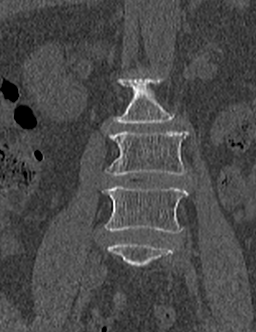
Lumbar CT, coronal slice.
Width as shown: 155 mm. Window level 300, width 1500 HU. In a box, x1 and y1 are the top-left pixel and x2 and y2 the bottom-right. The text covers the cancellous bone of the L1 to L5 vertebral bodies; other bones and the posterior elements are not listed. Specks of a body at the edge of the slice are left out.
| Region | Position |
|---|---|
| body of L2 | box x1=121 y1=95 x2=169 y2=122 |
| body of L3 | box x1=110 y1=135 x2=184 y2=174 |
| body of L4 | box x1=107 y1=187 x2=184 y2=232 |
| body of L5 | box x1=112 y1=247 x2=166 y2=261 |
The slice cuts through L2, L3, L4 and L5. Trabecular attenuation: 110 HU at L2, 60 HU at L3 and 60 HU at L4.